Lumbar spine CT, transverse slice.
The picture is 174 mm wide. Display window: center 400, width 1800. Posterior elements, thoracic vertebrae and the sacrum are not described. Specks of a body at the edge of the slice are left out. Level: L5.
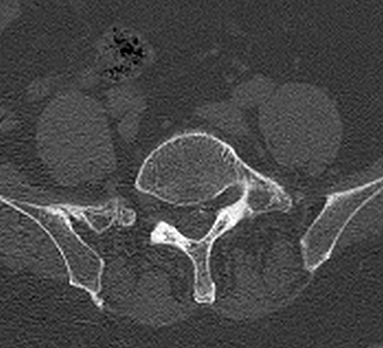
The slice cuts through the L5 vertebral body. The cancellous bone of L5 covers about 10.5 cm² here. Trabecular attenuation at L5 is about 100 HU.